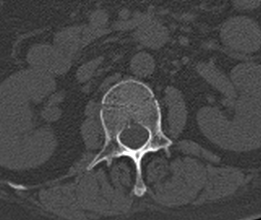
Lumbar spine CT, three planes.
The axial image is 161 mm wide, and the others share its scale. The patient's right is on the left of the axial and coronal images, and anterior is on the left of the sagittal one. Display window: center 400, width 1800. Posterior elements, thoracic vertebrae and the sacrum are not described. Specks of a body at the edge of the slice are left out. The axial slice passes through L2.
Image 1, axial: L2, about 160 HU.
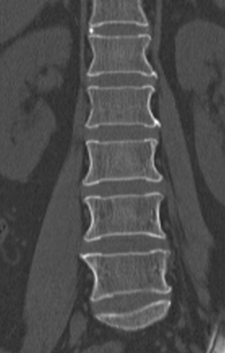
Image 2, coronal: L1, L2, L3, L4 and L5.
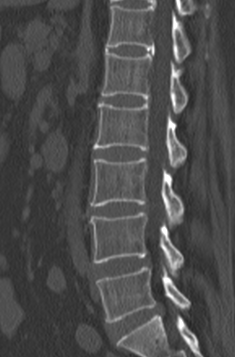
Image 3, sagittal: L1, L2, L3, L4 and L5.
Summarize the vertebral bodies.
- The cancellous bone measures about 140 HU at L1, 140 HU at L2, 130 HU at L3, 120 HU at L4 and 130 HU at L5.
- Lordosis from the top of L1 to the bottom of L5 measures about 25°.
- Inside its endplates, L4 is about 27 mm high at the front, 21 mm centrally and 23 mm at the back.
- Heights of L5 within the cortex: about 26 mm anterior, 21 mm central, 22 mm posterior.